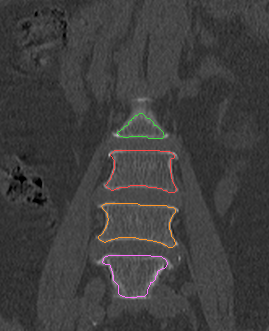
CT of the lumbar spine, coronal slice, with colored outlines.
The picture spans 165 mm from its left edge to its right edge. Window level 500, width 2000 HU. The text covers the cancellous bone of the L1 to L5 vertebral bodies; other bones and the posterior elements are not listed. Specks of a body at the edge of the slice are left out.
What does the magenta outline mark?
The cancellous bone of the body of L5. Trabecular attenuation at L5 is about 110 HU.
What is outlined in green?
The body of L2.
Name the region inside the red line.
The body of L3. The cancellous bone of L3 measures about 120 HU.
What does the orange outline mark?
The cancellous bone of the body of L4. The cancellous bone of L4 measures about 130 HU.